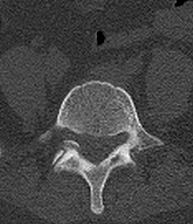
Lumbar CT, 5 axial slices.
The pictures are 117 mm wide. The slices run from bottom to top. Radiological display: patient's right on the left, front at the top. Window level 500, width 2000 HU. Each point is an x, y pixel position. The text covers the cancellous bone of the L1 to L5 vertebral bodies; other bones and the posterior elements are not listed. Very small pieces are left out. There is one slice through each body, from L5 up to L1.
Image 1, axial: L5 body at (98, 109).
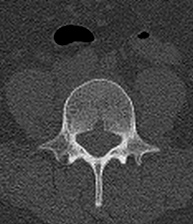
Image 2, axial: L4 body at (98, 99).
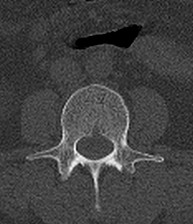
Image 3, axial: L3 body at (95, 107).
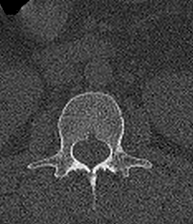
Image 4, axial: L2 body at (91, 112).
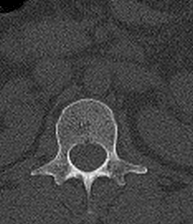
Image 5, axial: L1 body at (85, 121).
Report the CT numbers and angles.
Summary: Trabecular attenuation: 220 HU at L1, 240 HU at L2, 240 HU at L3, 240 HU at L4 and 270 HU at L5.